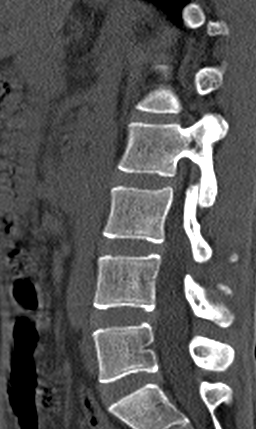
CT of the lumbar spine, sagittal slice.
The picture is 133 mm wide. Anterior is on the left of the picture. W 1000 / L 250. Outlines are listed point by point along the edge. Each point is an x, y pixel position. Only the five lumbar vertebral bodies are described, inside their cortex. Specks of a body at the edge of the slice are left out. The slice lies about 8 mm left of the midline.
- The slice cuts through L1, L2, L3, L4 and L5.
- Trabecular attenuation: 210 HU at L2, 220 HU at L3, 220 HU at L4 and 220 HU at L5.
The L1 body is at outline 156,95 168,95 174,108 146,109 141,105.
Position of the L2 body: outline 135,126 176,126 186,138 186,149 175,159 172,173 148,173 121,167 131,146.
The L3 body is at outline 114,190 170,192 161,222 160,240 140,234 107,234 113,213.
The L4 body is at outline 155,258 151,305 98,304 104,259.
Position of the L5 body: outline 147,326 152,328 152,343 142,348 154,351 153,368 122,369 126,373 103,380 96,334 104,330 142,330.